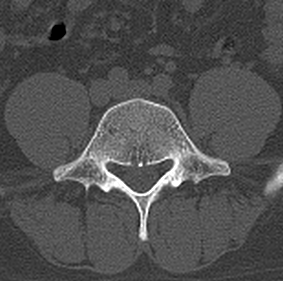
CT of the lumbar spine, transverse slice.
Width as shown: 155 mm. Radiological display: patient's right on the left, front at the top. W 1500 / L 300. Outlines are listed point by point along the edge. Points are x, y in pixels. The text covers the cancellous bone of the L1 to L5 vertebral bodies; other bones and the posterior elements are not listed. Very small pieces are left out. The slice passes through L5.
- The slice cuts through the L5 vertebral body.
- Here it is about 58 mm across and 34 mm from front to back.
Position of the body of L5: outline 135,99 169,111 194,152 155,163 145,158 131,158 127,164 110,159 95,162 86,152 107,113.